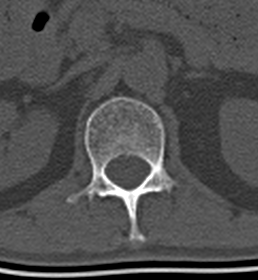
Lumbar CT, axial slice.
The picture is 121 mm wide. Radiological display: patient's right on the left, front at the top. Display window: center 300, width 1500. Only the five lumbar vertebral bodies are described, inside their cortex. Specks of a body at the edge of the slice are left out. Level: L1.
The slice cuts through the L1 vertebral body. It measures about 35 mm across and 32 mm from front to back on this slice. Mean attenuation inside L1: about 150 HU.